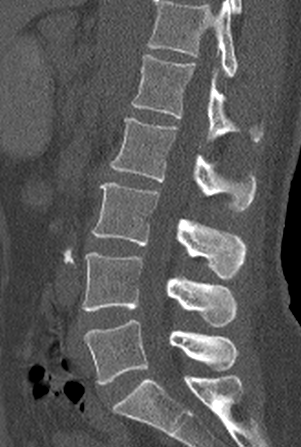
CT of the lumbar spine, sagittal slice.
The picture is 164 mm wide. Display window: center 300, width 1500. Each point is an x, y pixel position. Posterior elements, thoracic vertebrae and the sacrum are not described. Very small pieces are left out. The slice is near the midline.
The slice cuts through L1, L2, L3, L4 and L5. The cancellous bone measures about 180 HU at L1, 190 HU at L2, 170 HU at L3, 160 HU at L4 and 180 HU at L5. The angle between the upper endplate of L1 and the lower endplate of L5 is about 35°. Inside its endplates, L1 is about 27 mm high at the front, 25 mm centrally and 27 mm at the back.
The body of L1 is at (162, 83).
The body of L2 is at (143, 150).
The body of L3 is at (122, 209).
The body of L4 is at (110, 281).
Position of the body of L5: (114, 350).